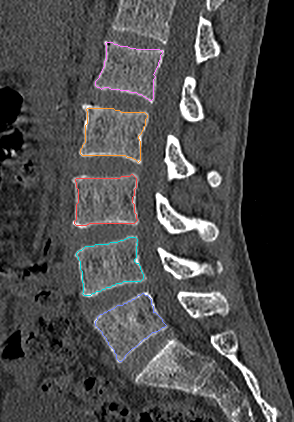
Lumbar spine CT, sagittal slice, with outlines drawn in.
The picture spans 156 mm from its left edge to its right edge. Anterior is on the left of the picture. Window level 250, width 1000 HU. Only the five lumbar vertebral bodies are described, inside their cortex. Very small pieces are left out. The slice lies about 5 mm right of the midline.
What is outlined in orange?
The cancellous bone of the body of L2.
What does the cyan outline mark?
The body of L4.
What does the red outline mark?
The cancellous bone of the body of L3.
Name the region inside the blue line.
The body of L5. Mean attenuation inside L5: about 180 HU.
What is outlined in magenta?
The body of L1. Trabecular attenuation at L1 is about 150 HU.